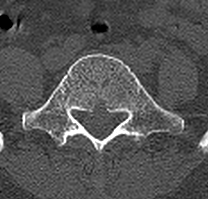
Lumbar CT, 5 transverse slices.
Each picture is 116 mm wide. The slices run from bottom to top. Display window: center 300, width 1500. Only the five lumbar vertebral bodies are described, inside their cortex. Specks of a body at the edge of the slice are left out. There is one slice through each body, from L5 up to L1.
Image 1, axial: L5, about 180 HU.
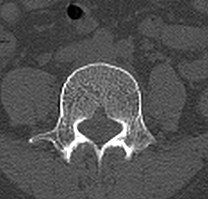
Image 2, axial: L4, about 160 HU.
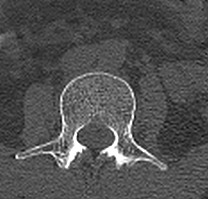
Image 3, axial: L3, about 160 HU.
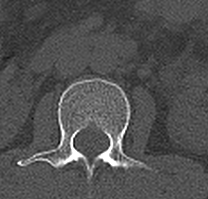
Image 4, axial: L2, about 160 HU.
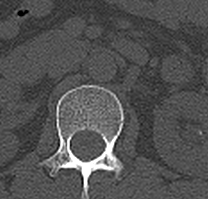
Image 5, axial: L1, about 190 HU.
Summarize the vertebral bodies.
Summary: Trabecular attenuation: 180 HU at L1, 170 HU at L2, 180 HU at L3, 180 HU at L4 and 190 HU at L5.